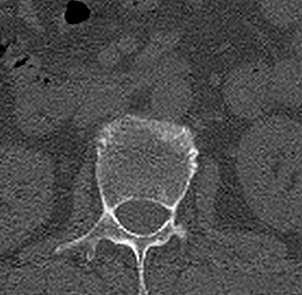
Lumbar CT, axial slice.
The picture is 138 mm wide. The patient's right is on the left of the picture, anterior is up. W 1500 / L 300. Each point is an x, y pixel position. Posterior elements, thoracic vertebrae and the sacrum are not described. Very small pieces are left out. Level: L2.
The L2 body is at (145, 162).
The L2 vertebral body is shown. The cancellous bone of L2 covers about 13.0 cm² here.